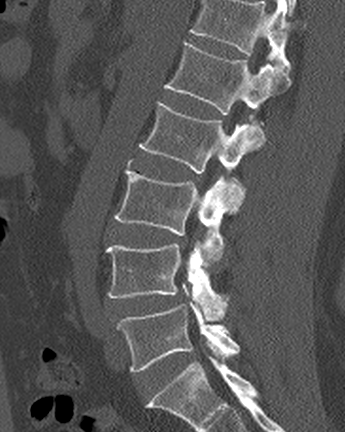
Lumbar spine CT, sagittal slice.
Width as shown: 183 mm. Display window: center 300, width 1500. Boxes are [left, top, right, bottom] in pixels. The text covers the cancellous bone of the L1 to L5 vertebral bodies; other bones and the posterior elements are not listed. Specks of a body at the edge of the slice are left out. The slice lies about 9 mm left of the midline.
Findings: The slice cuts through L1, L2, L3, L4 and L5. Trabecular attenuation: 120 HU at L1, 140 HU at L2, 130 HU at L3, 130 HU at L4 and 130 HU at L5.
The body of L1 is at box [170, 45, 246, 112].
The body of L2 is at box [143, 105, 219, 172].
Position of the body of L3: box [120, 176, 194, 233].
Position of the body of L4: box [111, 247, 177, 296].
Body of L5: box [120, 307, 191, 370].